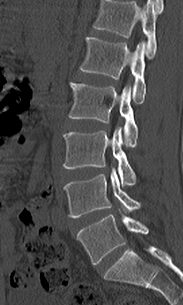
Lumbar CT, 7 sagittal slices.
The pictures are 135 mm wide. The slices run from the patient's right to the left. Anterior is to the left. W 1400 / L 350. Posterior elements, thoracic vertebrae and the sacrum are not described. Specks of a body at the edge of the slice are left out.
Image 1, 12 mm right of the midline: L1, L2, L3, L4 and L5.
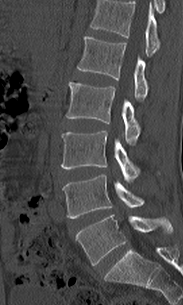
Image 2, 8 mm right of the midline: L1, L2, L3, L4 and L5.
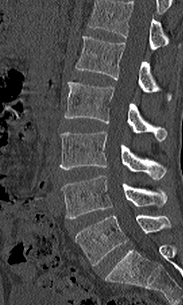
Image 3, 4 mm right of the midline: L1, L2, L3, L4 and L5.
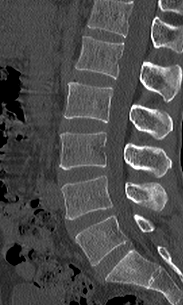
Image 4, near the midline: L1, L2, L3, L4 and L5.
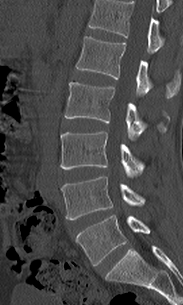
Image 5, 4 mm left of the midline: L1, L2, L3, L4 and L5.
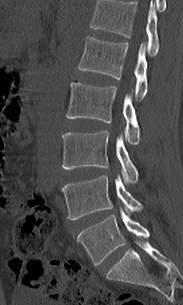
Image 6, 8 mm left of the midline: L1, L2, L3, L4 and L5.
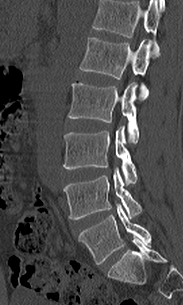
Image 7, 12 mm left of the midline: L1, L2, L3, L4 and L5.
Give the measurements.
Summary: Trabecular attenuation: 150 HU at L1, 150 HU at L2, 150 HU at L3, 160 HU at L4 and 180 HU at L5. The angle between the upper endplate of L1 and the lower endplate of L5 is about 45°. Inside its endplates, L2 is about 24 mm high at the front, 22 mm centrally and 25 mm at the back. Heights of L4 within the cortex: about 26 mm anterior, 22 mm central, 24 mm posterior.